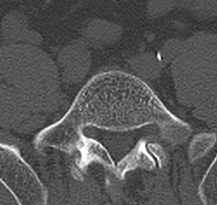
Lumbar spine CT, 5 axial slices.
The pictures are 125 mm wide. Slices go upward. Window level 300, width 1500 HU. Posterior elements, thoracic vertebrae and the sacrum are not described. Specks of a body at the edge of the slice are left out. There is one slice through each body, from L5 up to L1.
Image 1, axial: L5, about 100 HU.
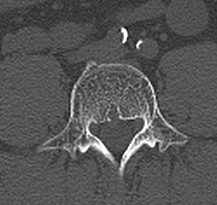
Image 2, axial: L4, about 110 HU.
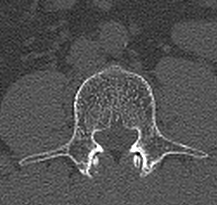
Image 3, axial: L3, about 80 HU.
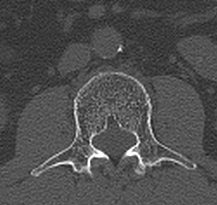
Image 4, axial: L2, about 70 HU.
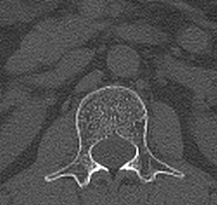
Image 5, axial: L1, about 80 HU.
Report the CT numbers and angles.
Trabecular attenuation: 90 HU at L1, 80 HU at L2, 100 HU at L3, 100 HU at L4 and 110 HU at L5.